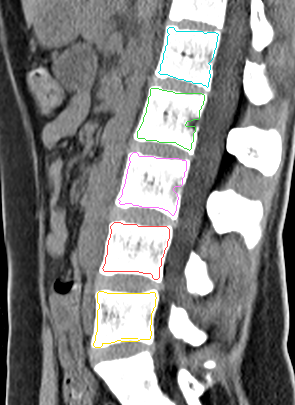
Lumbar spine CT, sagittal slice, with regions outlined in color.
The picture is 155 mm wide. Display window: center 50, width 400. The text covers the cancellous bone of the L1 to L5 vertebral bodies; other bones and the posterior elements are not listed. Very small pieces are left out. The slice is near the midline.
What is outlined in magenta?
The cancellous bone of the L3 body.
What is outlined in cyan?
The cancellous bone of the L1 body. The cancellous bone of L1 measures about 240 HU.
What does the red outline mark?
The cancellous bone of the L4 body.
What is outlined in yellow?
The L5 body.
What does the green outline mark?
The cancellous bone of the L2 body.